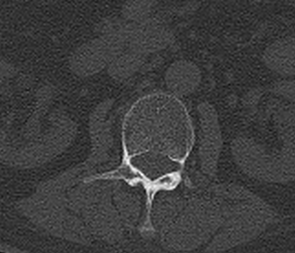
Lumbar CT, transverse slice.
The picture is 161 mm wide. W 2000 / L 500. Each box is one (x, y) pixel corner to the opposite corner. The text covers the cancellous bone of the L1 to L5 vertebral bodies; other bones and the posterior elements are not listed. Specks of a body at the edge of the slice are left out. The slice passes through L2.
Findings: The L2 vertebral body is shown. The cancellous bone of L2 covers about 10.1 cm² here.
Position of the body of L2: box (124, 95) to (192, 159).